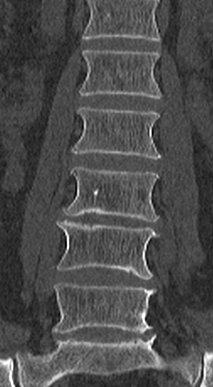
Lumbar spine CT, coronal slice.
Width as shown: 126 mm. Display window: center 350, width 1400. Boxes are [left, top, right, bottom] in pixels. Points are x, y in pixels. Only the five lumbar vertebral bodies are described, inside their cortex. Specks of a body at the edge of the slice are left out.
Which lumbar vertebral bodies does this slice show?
L1, L2, L3, L4 and L5.
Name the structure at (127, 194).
The body of L3.
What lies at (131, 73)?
The body of L1.
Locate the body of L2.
Box [74, 109, 157, 157].
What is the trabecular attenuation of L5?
The cancellous bone of L5 measures about 120 HU.